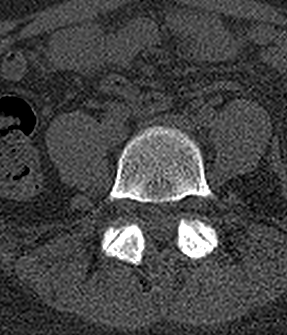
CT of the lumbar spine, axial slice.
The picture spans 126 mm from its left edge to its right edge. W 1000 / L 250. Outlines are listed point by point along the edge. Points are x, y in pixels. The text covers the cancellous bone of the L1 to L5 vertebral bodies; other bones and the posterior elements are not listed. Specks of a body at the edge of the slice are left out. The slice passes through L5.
L5 body: outline (156, 129) (182, 135) (194, 144) (201, 160) (202, 192) (174, 198) (113, 193) (128, 147).
The L5 vertebral body is shown. Here it is about 40 mm across and 30 mm from front to back. Mean attenuation inside L5: about 210 HU.